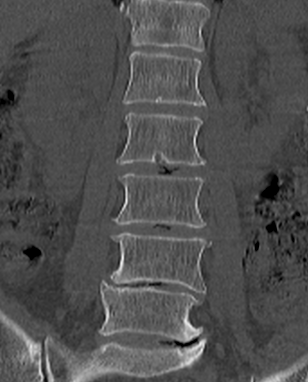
CT of the lumbar spine, coronal slice.
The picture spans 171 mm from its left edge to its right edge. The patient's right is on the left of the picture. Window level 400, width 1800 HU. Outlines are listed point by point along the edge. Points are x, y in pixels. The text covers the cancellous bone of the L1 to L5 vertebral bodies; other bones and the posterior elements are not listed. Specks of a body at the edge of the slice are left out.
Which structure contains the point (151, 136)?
The L2 vertebral body.
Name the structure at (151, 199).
The L3 vertebral body.
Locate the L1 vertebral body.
Outline (135, 54) (196, 60) (196, 89) (203, 104) (126, 102).
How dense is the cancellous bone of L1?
Trabecular attenuation at L1 is about 150 HU.